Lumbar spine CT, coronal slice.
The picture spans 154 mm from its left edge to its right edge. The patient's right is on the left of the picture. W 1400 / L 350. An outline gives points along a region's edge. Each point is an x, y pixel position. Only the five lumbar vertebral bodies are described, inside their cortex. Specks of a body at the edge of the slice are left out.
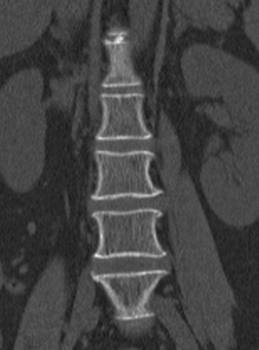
- Lumbar vertebral bodies on this slice: L1, L2, L3, L4 and L5.
- The cancellous bone measures about 120 HU at L2, 120 HU at L3, 100 HU at L4 and 100 HU at L5.
Body of L1: outline 111,44 122,45 123,64 126,67 128,74 135,79 136,83 128,85 105,85 106,80 115,69 116,55.
The body of L2 is at outline 131,95 140,96 138,102 140,122 148,136 145,138 101,138 100,134 105,126 106,117 106,106 103,97 127,97.
Position of the body of L3: outline 100,152 113,156 148,153 150,158 147,162 147,178 156,193 126,193 97,198 101,182 101,166 97,156.
Position of the body of L4: outline 148,210 159,213 154,219 153,230 163,255 123,252 98,256 103,233 95,213 124,215.
The body of L5 is at outline 149,272 162,274 145,295 142,303 142,310 145,314 137,317 124,318 123,311 108,286 97,277.